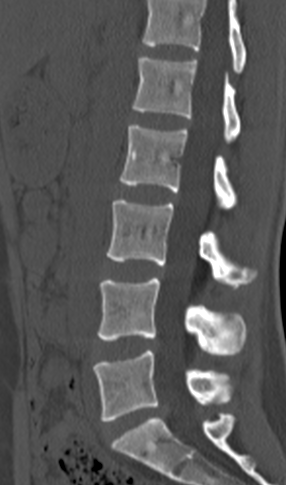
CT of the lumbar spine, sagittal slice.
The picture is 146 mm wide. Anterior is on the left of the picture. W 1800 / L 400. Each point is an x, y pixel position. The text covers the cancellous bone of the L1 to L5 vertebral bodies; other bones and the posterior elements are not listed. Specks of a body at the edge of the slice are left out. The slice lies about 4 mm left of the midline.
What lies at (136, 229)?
The L3 body.
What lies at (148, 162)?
The L2 body.
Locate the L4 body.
(128, 308).
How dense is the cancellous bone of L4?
The cancellous bone of L4 measures about 310 HU.
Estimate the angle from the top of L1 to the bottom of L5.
The angle between the upper endplate of L1 and the lower endplate of L5 is about 20°.